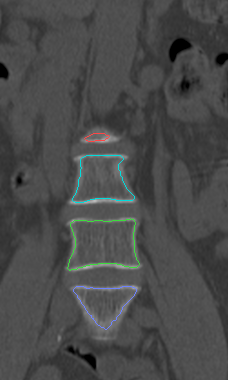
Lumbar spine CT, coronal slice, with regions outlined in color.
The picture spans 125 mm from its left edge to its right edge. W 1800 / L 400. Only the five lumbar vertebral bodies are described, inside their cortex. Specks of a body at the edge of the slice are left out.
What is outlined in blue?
The body of L5.
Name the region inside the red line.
The body of L2.
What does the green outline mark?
The cancellous bone of the body of L4. Mean attenuation inside L4: about 100 HU.
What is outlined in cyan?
The body of L3.